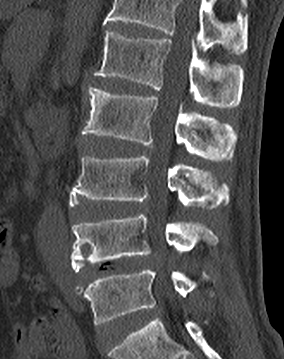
CT of the lumbar spine, sagittal slice.
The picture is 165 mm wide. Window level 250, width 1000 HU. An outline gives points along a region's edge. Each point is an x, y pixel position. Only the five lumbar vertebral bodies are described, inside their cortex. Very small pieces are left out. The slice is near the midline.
- The slice shows the L1, L2, L3, L4 and L5 vertebral bodies.
- Lordosis from the top of L1 to the bottom of L5 measures about 25°.
L1 vertebral body: outline (109, 32) (126, 39) (169, 41) (168, 51) (159, 64) (159, 87) (123, 76) (103, 74).
The L2 vertebral body is at outline (91, 89) (99, 91) (107, 100) (121, 96) (154, 98) (155, 109) (145, 121) (150, 134) (149, 143) (105, 133) (88, 132) (95, 112) (95, 96), with a gap at outline (104, 104) (107, 104) (107, 115) (100, 116) (101, 105).
The L3 vertebral body is at outline (84, 158) (98, 161) (145, 159) (144, 172) (134, 180) (144, 187) (144, 198) (96, 199) (82, 193) (79, 188) (84, 172).
The L4 vertebral body is at outline (130, 218) (144, 218) (144, 230) (137, 238) (144, 241) (147, 250) (145, 254) (123, 253) (99, 260) (94, 259) (96, 252) (94, 246) (85, 241) (80, 233) (75, 230) (83, 223) (102, 223) (128, 220).
Position of the L5 vertebral body: outline (148, 271) (153, 275) (149, 293) (155, 304) (151, 308) (131, 310) (97, 323) (95, 310) (87, 295) (89, 287) (104, 278) (129, 277).